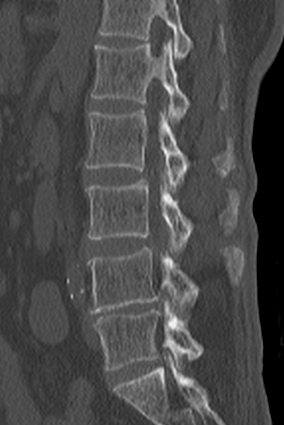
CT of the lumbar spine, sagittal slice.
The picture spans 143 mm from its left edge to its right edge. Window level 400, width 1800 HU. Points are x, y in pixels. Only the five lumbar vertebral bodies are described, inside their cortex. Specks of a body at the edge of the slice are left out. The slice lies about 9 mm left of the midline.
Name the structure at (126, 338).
The body of L5.
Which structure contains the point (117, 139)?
The body of L2.
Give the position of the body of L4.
(118, 279).
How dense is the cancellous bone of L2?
The cancellous bone of L2 measures about 120 HU.